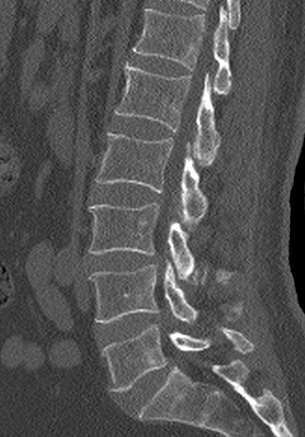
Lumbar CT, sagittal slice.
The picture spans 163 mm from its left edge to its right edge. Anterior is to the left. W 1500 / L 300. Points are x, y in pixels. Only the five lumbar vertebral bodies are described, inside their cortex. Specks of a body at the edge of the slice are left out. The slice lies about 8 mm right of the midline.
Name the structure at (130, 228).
The L3 body.
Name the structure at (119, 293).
The L4 body.
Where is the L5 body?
(128, 360).
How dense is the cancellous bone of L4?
Trabecular attenuation at L4 is about 120 HU.